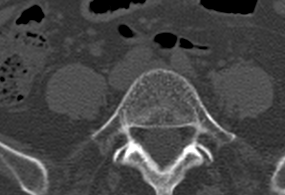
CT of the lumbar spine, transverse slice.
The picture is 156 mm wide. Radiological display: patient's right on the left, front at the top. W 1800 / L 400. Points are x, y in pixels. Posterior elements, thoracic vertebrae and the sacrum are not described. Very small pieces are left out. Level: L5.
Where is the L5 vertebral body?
(161, 98).
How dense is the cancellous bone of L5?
The cancellous bone of L5 measures about 100 HU.